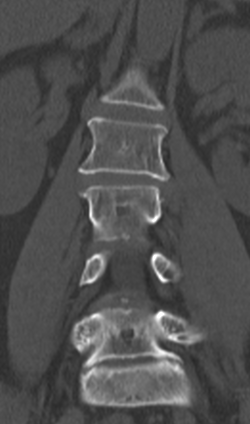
Lumbar CT, coronal slice.
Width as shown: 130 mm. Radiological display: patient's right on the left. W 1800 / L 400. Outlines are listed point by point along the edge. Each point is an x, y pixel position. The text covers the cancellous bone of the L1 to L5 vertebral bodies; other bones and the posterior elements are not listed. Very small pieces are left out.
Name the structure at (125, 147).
The L2 vertebral body.
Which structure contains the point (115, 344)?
The L5 vertebral body.
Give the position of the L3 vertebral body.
Outline 95,187 152,188 156,192 157,212 150,218 130,203 118,205 113,208 106,231 94,219 93,206 87,194.
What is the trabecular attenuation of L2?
Mean attenuation inside L2: about 130 HU.